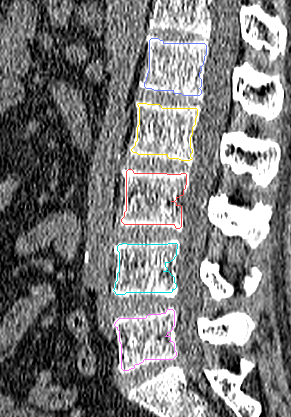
Lumbar CT, sagittal slice, with regions outlined in color.
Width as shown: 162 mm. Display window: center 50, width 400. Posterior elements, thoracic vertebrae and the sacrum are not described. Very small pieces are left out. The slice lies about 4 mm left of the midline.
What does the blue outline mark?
The L1 body.
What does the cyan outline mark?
The L4 body. Trabecular attenuation at L4 is about 120 HU.
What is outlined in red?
The L3 body.
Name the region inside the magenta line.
The cancellous bone of the L5 body. The cancellous bone of L5 measures about 140 HU.
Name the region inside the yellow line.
The cancellous bone of the L2 body.